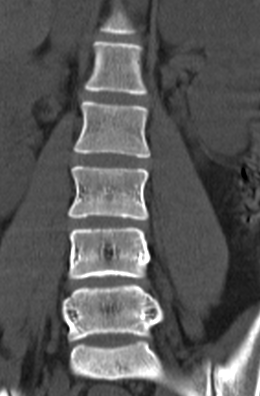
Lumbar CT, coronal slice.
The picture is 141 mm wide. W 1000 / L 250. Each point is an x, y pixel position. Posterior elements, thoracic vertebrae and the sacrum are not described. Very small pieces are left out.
{"L1 vertebral body": "(117, 71)", "L2 vertebral body": "(106, 130)", "L3 vertebral body": "(100, 191)", "L4 vertebral body": "(128, 246)", "L5 vertebral body": "(114, 311)"}
The slice cuts through L1, L2, L3, L4 and L5.